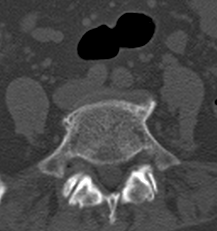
Lumbar spine CT, 5 transverse slices.
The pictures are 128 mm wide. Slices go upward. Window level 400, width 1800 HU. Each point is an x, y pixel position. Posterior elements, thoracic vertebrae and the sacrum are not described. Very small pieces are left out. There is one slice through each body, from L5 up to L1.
Image 1, axial: body of L5 at (114, 131).
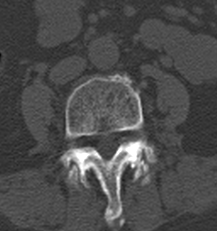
Image 2, axial: body of L4 at (114, 100).
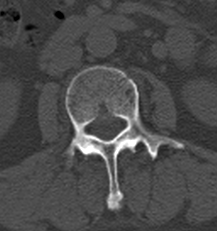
Image 3, axial: body of L3 at (98, 86).
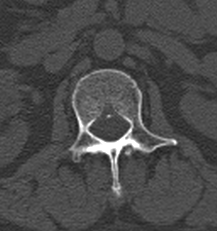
Image 4, axial: body of L2 at (106, 88).
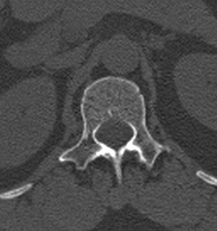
Image 5, axial: body of L1 at (111, 96).
The cancellous bone measures about 150 HU at L1, 150 HU at L2, 140 HU at L3, 140 HU at L4 and 140 HU at L5.